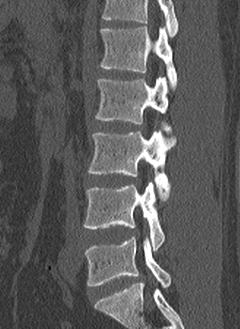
Lumbar spine CT, 5 sagittal slices.
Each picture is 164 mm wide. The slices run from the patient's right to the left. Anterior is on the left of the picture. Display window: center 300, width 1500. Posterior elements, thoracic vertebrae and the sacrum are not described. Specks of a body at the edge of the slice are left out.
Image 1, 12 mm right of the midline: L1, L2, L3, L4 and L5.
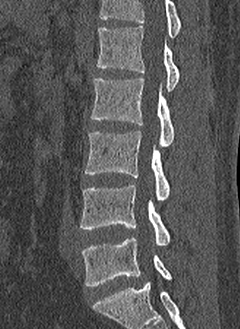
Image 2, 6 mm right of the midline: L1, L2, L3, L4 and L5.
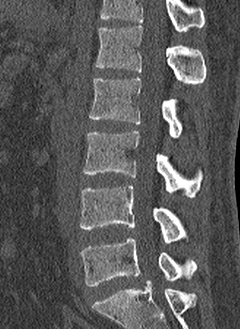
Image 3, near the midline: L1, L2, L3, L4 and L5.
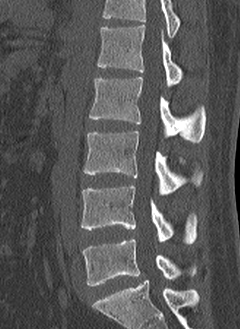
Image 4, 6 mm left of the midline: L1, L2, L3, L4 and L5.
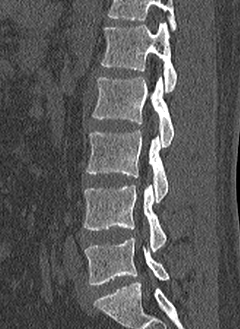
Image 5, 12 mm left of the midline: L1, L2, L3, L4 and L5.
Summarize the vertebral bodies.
- The cancellous bone measures about 250 HU at L1, 250 HU at L2, 250 HU at L3, 240 HU at L4 and 240 HU at L5.
- The angle between the upper endplate of L1 and the lower endplate of L5 is under 10°.
- Heights of L4 within the cortex: about 26 mm anterior, 22 mm central, 26 mm posterior.
- Heights of L2 within the cortex: about 27 mm anterior, 26 mm central, 30 mm posterior.